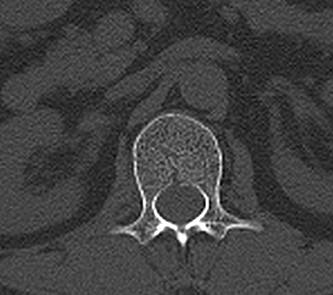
Lumbar CT, axial slice.
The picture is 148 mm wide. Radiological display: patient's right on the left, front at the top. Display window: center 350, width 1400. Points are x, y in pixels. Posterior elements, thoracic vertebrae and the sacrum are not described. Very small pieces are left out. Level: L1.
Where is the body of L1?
(172, 144).
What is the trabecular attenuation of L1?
The cancellous bone of L1 measures about 120 HU.